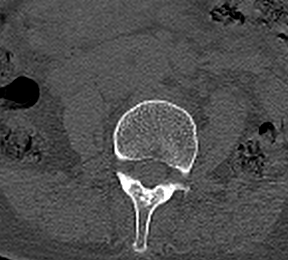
Lumbar spine CT, axial slice.
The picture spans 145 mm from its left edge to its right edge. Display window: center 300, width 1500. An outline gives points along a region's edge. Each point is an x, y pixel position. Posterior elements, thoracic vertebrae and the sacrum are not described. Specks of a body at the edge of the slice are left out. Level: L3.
Position of the L3 body: outline 144,102 168,102 189,115 197,141 188,169 156,157 119,156 117,128 128,113.
The slice cuts through the L3 vertebral body. It measures about 40 mm across and 33 mm from front to back on this slice. Mean attenuation inside L3: about 120 HU.